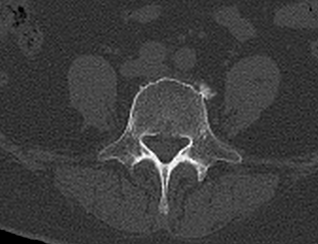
Lumbar CT, transverse slice.
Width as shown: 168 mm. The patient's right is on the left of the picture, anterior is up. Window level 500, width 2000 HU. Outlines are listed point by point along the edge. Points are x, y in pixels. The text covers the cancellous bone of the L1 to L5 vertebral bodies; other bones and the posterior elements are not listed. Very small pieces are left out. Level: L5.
The L5 vertebral body is shown. The cancellous bone of L5 covers about 9.6 cm² here.
{"L5 body": "outline 164,80 206,94 202,106 209,132 201,139 162,131 132,134 132,112 141,90"}